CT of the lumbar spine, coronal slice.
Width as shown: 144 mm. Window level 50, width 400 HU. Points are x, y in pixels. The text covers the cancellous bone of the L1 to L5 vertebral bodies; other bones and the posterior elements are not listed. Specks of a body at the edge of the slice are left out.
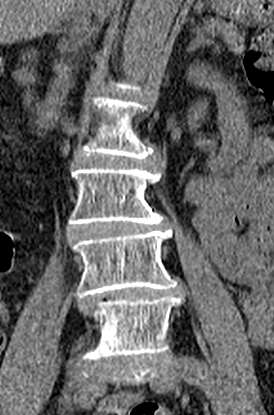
Lumbar vertebral bodies on this slice: L2, L3, L4 and L5. Trabecular attenuation: 80 HU at L3, 70 HU at L4 and 120 HU at L5.
{"L2 vertebral body": "(117, 142); (121, 105)", "L3 vertebral body": "(117, 195)", "L4 vertebral body": "(124, 260)", "L5 vertebral body": "(130, 326)"}